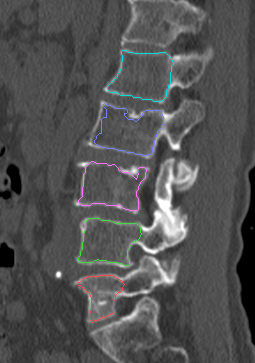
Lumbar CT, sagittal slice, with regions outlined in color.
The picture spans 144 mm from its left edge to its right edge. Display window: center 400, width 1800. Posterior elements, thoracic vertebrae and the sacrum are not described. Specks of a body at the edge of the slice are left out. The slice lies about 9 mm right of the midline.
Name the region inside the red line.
The cancellous bone of the body of L5.
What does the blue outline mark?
The body of L2.
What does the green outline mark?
The body of L4.
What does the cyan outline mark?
The cancellous bone of the body of L1. Mean attenuation inside L1: about 80 HU.
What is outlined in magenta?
The body of L3.